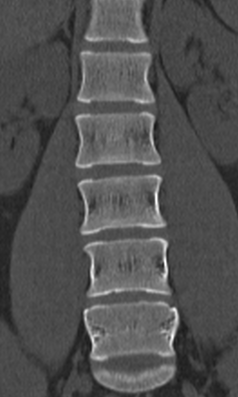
CT of the lumbar spine, coronal slice.
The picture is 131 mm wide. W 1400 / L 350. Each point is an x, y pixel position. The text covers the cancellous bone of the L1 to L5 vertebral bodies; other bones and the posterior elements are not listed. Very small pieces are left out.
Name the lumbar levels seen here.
L1, L2, L3, L4 and L5.
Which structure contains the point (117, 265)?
The body of L4.
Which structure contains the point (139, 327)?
The body of L5.
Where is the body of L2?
(106, 138).
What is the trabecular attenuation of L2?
Mean attenuation inside L2: about 200 HU.